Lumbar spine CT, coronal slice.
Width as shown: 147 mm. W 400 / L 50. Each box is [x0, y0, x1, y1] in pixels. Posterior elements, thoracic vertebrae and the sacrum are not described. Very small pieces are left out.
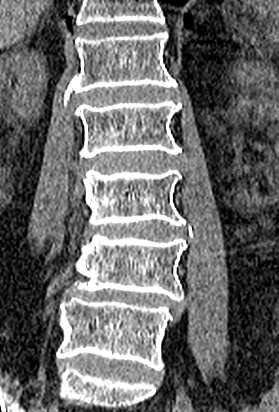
The slice shows the L1, L2, L3, L4 and L5 vertebral bodies. Trabecular attenuation: 60 HU at L1, 80 HU at L2, 90 HU at L3, 90 HU at L4 and 100 HU at L5. In the coronal plane L1 and L5 are tilted about 12° against each other.
Position of the L1 body: box [77, 35, 169, 91].
L2 body: box [81, 104, 179, 156].
L3 body: box [88, 172, 180, 224].
L4 body: box [83, 239, 184, 300].
L5 body: box [61, 300, 167, 368].